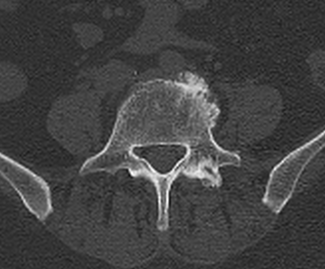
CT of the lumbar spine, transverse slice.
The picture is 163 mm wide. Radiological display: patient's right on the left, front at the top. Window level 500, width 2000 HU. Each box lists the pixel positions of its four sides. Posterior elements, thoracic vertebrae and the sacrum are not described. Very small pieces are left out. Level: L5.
The slice cuts through the L5 vertebral body. Cross-sectional area of the cancellous bone of L5: about 12.3 cm². The cancellous bone of L5 measures about 200 HU.
Position of the L5 body: box left=113, top=81, right=213, bottom=149.